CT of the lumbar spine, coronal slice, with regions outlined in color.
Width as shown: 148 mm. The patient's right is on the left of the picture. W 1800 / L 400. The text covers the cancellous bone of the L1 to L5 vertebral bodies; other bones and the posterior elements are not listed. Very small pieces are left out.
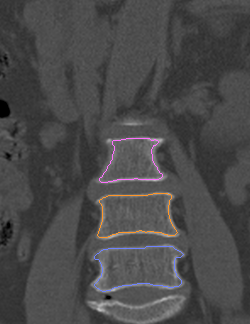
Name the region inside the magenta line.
The cancellous bone of the body of L3. Mean attenuation inside L3: about 130 HU.
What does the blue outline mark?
The cancellous bone of the body of L5. Mean attenuation inside L5: about 130 HU.
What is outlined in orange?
The cancellous bone of the body of L4.